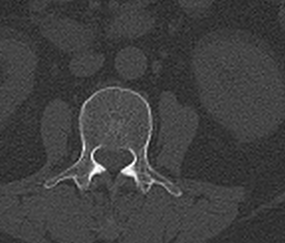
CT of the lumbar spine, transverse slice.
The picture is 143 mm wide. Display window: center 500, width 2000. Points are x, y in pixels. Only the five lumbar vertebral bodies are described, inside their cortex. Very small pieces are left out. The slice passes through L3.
The L3 vertebral body is shown. The cancellous bone of L3 covers about 9.0 cm² here. The cancellous bone of L3 measures about 120 HU.
Position of the L3 vertebral body: (112, 117).